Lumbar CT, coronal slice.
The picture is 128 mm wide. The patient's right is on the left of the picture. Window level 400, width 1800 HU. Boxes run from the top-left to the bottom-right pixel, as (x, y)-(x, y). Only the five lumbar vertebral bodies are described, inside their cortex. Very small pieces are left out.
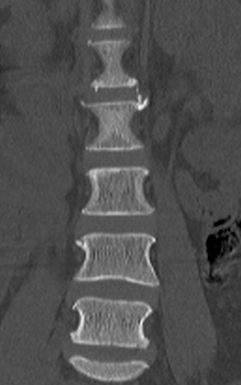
The L1 body appears in 2 pieces: box (99, 41)-(118, 49); box (99, 78)-(127, 85).
L2 body, in 2 parts: box (93, 125)-(135, 150); box (97, 103)-(133, 114).
The L3 body is at box (86, 168)-(150, 214).
Position of the L4 body: box (78, 236)-(157, 285).
Position of the L5 body: box (74, 299)-(148, 348).
- The slice shows the L1, L2, L3, L4 and L5 vertebral bodies.